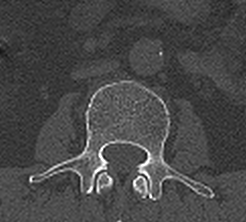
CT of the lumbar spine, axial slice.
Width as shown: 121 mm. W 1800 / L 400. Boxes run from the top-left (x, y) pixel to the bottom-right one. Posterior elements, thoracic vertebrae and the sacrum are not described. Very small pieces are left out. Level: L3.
The slice cuts through the L3 vertebral body. It measures about 39 mm across and 34 mm from front to back on this slice.
L3 vertebral body: box (89, 83) to (168, 152).